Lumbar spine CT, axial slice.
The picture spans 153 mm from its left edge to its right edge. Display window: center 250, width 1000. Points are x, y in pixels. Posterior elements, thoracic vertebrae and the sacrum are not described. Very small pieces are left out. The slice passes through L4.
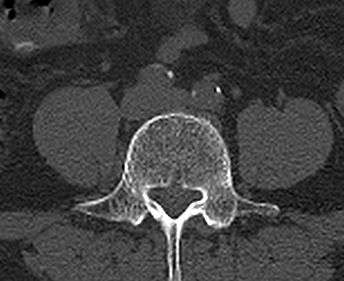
The slice cuts through the L4 vertebral body. The cancellous bone of L4 covers about 12.3 cm² here.
The body of L4 is at (177, 148).